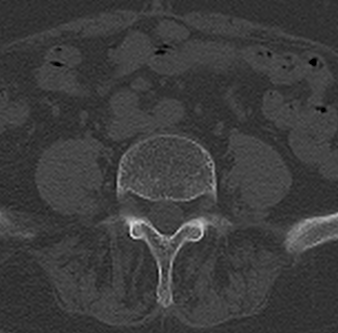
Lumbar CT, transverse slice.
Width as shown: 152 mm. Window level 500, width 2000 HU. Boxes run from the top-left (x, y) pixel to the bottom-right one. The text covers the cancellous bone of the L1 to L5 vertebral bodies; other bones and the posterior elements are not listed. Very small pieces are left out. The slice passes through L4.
L4 body: box (121, 137) to (213, 199).
- The L4 vertebral body is shown.
- Here it is about 41 mm across and 28 mm from front to back.
- Mean attenuation inside L4: about 50 HU.